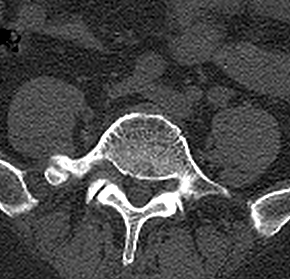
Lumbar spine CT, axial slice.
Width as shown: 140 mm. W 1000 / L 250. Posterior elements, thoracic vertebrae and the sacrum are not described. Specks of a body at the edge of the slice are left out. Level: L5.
- The slice cuts through the L5 vertebral body.
- Cross-sectional area of the cancellous bone of L5: about 9.9 cm².
- The cancellous bone of L5 measures about 200 HU.